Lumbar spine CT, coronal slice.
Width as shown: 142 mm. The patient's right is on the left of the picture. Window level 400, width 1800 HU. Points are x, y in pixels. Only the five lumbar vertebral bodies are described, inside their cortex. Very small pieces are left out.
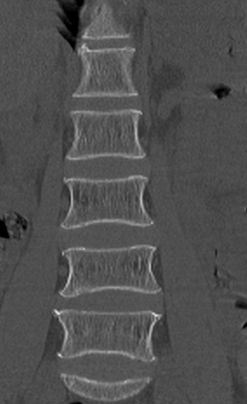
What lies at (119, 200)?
The body of L3.
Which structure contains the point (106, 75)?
The body of L1.
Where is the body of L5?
(129, 333).
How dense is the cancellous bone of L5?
The cancellous bone of L5 measures about 100 HU.